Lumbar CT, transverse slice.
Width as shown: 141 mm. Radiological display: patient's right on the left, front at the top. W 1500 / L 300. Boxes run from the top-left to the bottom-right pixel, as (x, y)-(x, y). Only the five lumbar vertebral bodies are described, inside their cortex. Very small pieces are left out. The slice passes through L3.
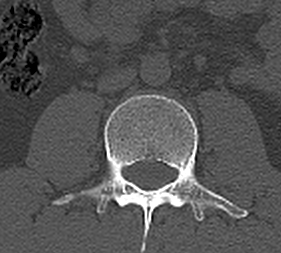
The L3 vertebral body is shown. It measures about 45 mm across and 34 mm from front to back on this slice. Mean attenuation inside L3: about 210 HU.
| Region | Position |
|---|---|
| body of L3 | box (106, 97)-(196, 165) |